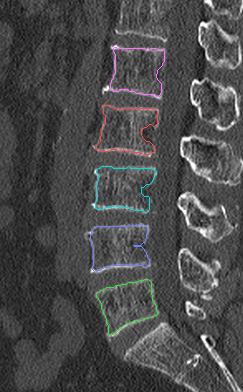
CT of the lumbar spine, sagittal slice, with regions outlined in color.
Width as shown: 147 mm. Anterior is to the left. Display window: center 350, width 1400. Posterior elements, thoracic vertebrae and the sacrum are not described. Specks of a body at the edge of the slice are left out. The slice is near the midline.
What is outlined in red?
The cancellous bone of the L2 vertebral body. Mean attenuation inside L2: about 100 HU.
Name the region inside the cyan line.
The L3 vertebral body.
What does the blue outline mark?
The L4 vertebral body. The cancellous bone of L4 measures about 100 HU.
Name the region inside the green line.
The cancellous bone of the L5 vertebral body. The cancellous bone of L5 measures about 110 HU.
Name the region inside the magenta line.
The L1 vertebral body. Mean attenuation inside L1: about 70 HU.